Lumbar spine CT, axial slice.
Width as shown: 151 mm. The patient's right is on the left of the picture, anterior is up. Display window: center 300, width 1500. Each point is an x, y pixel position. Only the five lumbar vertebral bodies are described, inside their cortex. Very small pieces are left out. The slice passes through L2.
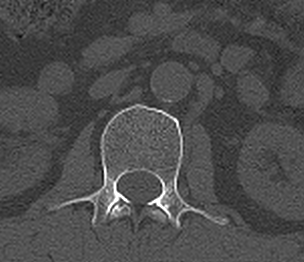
The L2 vertebral body is shown. Cross-sectional area of the cancellous bone of L2: about 11.3 cm².
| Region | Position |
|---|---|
| body of L2 | (139, 138) |